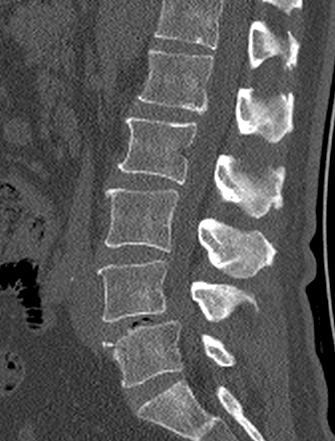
CT of the lumbar spine, sagittal slice.
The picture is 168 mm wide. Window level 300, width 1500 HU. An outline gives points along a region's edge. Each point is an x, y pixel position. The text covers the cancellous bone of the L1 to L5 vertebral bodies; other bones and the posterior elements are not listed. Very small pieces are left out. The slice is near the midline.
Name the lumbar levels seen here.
L1, L2, L3, L4 and L5.
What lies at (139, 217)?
The body of L3.
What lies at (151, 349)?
The body of L5.
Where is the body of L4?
Outline (152, 262) (165, 265) (159, 286) (163, 310) (143, 310) (112, 321) (105, 320) (107, 283) (101, 274) (103, 269) (110, 266) (144, 266).
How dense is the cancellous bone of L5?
Trabecular attenuation at L5 is about 210 HU.
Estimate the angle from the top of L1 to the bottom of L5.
Lordosis from the top of L1 to the bottom of L5 measures about 25°.